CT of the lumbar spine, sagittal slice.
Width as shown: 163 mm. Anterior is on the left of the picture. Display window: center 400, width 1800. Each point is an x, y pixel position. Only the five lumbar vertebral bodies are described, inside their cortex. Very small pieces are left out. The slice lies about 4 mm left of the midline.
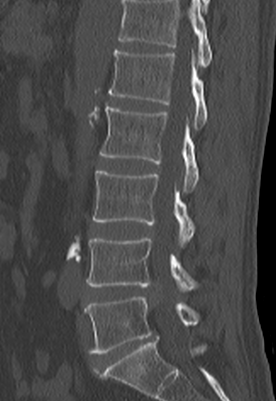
Findings: Lumbar vertebral bodies on this slice: L1, L2, L3, L4 and L5. The cancellous bone measures about 110 HU at L1, 120 HU at L2, 110 HU at L3, 100 HU at L4 and 100 HU at L5.
Position of the L1 body: (137, 76).
The L2 body is at (131, 136).
L3 body: (120, 198).
Position of the L4 body: (112, 263).
Position of the L5 body: (116, 322).